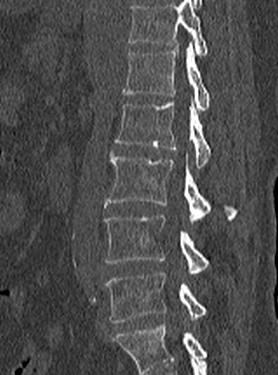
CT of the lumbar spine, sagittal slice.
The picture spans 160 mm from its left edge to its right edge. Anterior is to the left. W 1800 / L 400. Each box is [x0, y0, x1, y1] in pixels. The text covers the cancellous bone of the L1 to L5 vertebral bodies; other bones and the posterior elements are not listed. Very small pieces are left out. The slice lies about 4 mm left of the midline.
Findings: Lumbar vertebral bodies on this slice: L1, L2, L3, L4 and L5. Lordosis from the top of L1 to the bottom of L5 measures about 10°.
The L1 vertebral body is at box [125, 54, 174, 96].
The L2 vertebral body is at box [120, 104, 174, 149].
Position of the L3 vertebral body: box [111, 158, 170, 203].
L4 vertebral body: box [108, 217, 163, 263].
L5 vertebral body: box [109, 275, 164, 322].